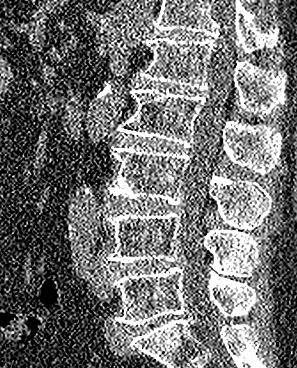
Lumbar CT, sagittal slice.
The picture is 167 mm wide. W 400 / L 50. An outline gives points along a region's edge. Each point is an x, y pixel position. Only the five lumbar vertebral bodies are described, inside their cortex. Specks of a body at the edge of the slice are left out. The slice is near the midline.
Lumbar vertebral bodies on this slice: L1, L2, L3, L4 and L5. Lordosis from the top of L1 to the bottom of L5 measures about 20°.
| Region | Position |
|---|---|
| L1 vertebral body | outline 164,39 171,42 203,42 211,39 211,47 204,61 203,87 183,85 177,81 155,80 149,76 155,63 161,64 151,42 |
| L2 vertebral body | outline 154,90 164,95 202,99 202,106 190,125 192,139 189,144 122,129 135,120 138,114 143,114 145,108 133,92 |
| L3 vertebral body | outline 124,149 184,156 186,166 176,176 179,200 133,195 132,189 113,192 122,171 127,171 126,163 115,153 |
| L4 vertebral body | outline 169,214 173,214 176,218 176,229 169,234 176,246 176,254 173,259 168,257 163,259 161,257 147,257 132,261 112,259 126,239 124,236 127,235 126,227 124,225 115,225 111,221 112,218 117,220 125,216 158,218 |
| L5 vertebral body | outline 174,271 182,274 177,291 184,310 165,312 141,323 126,321 126,293 118,282 |